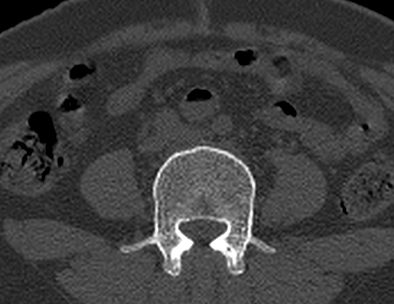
Lumbar spine CT, transverse slice.
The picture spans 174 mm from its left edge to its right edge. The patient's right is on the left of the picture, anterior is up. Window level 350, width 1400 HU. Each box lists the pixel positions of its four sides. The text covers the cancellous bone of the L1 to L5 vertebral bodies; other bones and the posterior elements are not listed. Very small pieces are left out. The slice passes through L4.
L4 body: box left=155, top=149, right=253, bottom=226.
Findings: The slice cuts through the L4 vertebral body. Here it is about 43 mm across and 34 mm from front to back.